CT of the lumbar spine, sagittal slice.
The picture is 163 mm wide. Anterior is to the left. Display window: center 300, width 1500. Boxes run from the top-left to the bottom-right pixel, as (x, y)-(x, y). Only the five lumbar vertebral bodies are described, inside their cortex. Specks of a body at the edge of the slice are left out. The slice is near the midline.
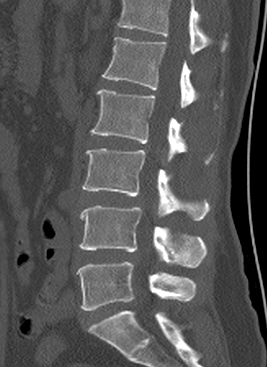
The slice shows the L1, L2, L3, L4 and L5 vertebral bodies. The angle between the upper endplate of L1 and the lower endplate of L5 is about 20°.
{"L1 vertebral body": "box (105, 39)-(164, 87)", "L2 vertebral body": "box (95, 91)-(152, 141)", "L3 vertebral body": "box (85, 150)-(143, 193)", "L4 vertebral body": "box (83, 208)-(139, 249)", "L5 vertebral body": "box (80, 263)-(132, 309)"}